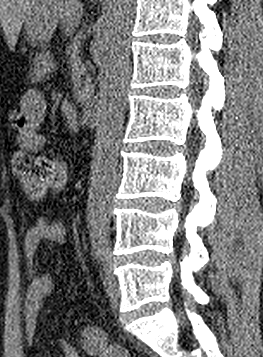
Lumbar spine CT, sagittal slice.
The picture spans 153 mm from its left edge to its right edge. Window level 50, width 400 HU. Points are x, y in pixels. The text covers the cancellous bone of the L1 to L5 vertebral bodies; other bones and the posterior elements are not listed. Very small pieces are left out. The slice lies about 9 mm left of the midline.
Findings: Lumbar vertebral bodies on this slice: L1, L2, L3, L4 and L5. Trabecular attenuation: 190 HU at L1, 180 HU at L2, 200 HU at L3, 160 HU at L4 and 180 HU at L5.
The body of L1 is at (154, 64).
Position of the body of L2: (151, 118).
Body of L3: (144, 174).
The body of L4 is at (136, 228).
Body of L5: (140, 283).